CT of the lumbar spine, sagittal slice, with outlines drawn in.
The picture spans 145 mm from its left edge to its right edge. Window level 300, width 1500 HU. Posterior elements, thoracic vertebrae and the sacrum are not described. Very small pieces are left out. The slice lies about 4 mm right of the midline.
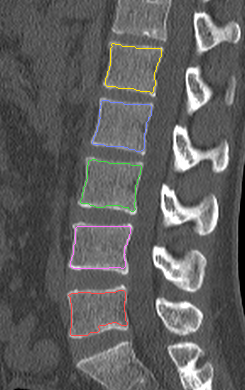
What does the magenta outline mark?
The L4 body.
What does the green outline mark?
The cancellous bone of the L3 body. The cancellous bone of L3 measures about 190 HU.
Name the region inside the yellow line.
The L1 body. The cancellous bone of L1 measures about 210 HU.
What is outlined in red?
The L5 body. Trabecular attenuation at L5 is about 190 HU.
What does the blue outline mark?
The cancellous bone of the L2 body. Trabecular attenuation at L2 is about 200 HU.